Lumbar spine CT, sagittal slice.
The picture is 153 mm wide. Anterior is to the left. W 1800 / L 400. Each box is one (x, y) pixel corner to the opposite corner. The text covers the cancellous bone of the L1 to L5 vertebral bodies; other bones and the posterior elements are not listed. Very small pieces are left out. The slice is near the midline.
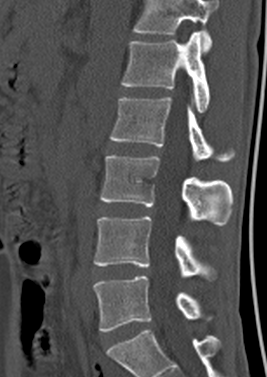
The slice shows the L1, L2, L3, L4 and L5 vertebral bodies. The cancellous bone measures about 200 HU at L1, 240 HU at L2, 200 HU at L3, 230 HU at L4 and 240 HU at L5. Lordosis from the top of L1 to the bottom of L5 measures about 15°. Heights of L5 within the cortex: about 26 mm anterior, 20 mm central, 22 mm posterior.
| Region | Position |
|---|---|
| L1 vertebral body | box (123, 43) to (178, 86) |
| L2 vertebral body | box (113, 101) to (169, 143) |
| L3 vertebral body | box (104, 158) to (158, 203) |
| L4 vertebral body | box (96, 219) to (150, 265) |
| L5 vertebral body | box (96, 278) to (150, 329) |